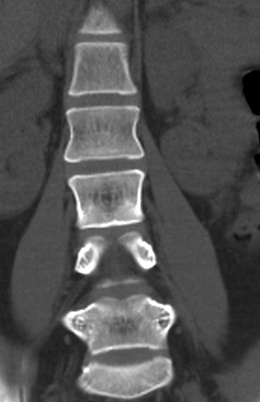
CT of the lumbar spine, coronal slice.
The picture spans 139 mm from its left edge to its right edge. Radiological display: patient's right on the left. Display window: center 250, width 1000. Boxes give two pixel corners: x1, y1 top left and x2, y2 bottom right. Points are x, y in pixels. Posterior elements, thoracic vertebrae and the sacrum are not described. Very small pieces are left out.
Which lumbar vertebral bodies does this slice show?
L1, L2, L3, L4 and L5.
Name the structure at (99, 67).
The body of L1.
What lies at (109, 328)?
The body of L5.
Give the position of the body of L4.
Box x1=84 y1=246 x2=95 y2=263; box x1=134 y1=242 x2=149 y2=260.
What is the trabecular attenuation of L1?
The cancellous bone of L1 measures about 170 HU.